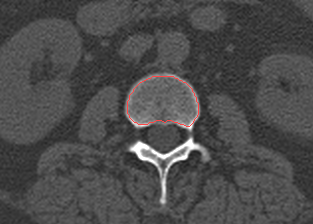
Lumbar CT, transverse slice, with colored outlines.
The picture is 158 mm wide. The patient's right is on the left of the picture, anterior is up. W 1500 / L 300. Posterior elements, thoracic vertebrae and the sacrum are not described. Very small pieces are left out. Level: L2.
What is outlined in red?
The cancellous bone of the L2 vertebral body. The cancellous bone of L2 measures about 160 HU.